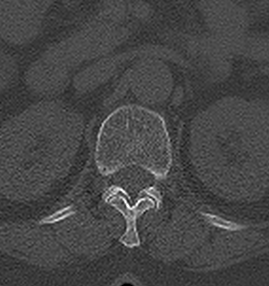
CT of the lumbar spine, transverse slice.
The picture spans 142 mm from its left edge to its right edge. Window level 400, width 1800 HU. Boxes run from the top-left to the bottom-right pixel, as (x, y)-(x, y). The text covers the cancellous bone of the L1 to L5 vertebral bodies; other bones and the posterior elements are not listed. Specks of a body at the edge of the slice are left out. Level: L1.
L1 body: box (98, 107)-(169, 172).
The slice cuts through the L1 vertebral body. Cross-sectional area of the cancellous bone of L1: about 9.9 cm². Mean attenuation inside L1: about 80 HU.